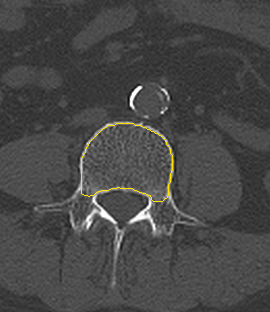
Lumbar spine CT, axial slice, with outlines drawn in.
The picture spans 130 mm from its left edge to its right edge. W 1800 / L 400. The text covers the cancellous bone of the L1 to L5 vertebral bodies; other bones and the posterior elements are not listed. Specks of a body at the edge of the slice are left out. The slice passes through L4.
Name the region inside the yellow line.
The L4 vertebral body.